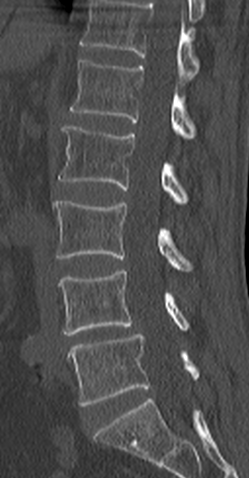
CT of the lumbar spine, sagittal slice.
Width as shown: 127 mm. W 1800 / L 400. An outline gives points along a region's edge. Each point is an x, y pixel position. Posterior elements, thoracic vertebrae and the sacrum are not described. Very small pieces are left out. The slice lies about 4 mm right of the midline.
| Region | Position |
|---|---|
| body of L1 | outline 80,62 141,71 141,82 133,93 134,119 74,111 82,92 |
| body of L2 | outline 64,127 114,138 133,137 133,148 121,162 127,185 112,180 63,182 60,175 70,159 70,136 |
| body of L3 | outline 59,203 97,210 124,205 123,220 113,230 119,236 121,255 79,252 60,258 63,225 |
| body of L4 | outline 120,273 125,274 122,304 129,322 93,323 67,334 68,300 63,281 100,281 |
| body of L5 | outline 131,338 142,340 137,364 145,385 130,385 82,403 84,390 73,354 76,347 |
The slice shows the L1, L2, L3, L4 and L5 vertebral bodies. Trabecular attenuation: 100 HU at L1, 50 HU at L2, 70 HU at L3, 90 HU at L4 and 150 HU at L5. The angle between the upper endplate of L1 and the lower endplate of L5 is about 30°.